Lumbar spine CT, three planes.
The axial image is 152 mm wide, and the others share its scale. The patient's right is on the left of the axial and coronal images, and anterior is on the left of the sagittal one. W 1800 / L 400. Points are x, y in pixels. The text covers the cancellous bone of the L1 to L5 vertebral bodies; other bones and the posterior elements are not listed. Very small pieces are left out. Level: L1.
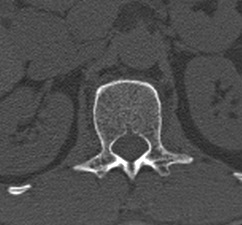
Image 1, axial: body of L1 at (122, 107).
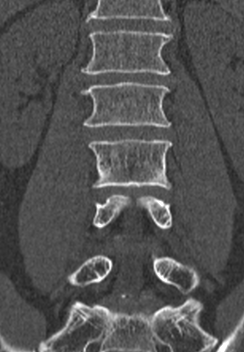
Image 2, coronal: body of L1 at (113, 51); body of L2 at (130, 104); body of L3 at (112, 156); body of L4 at (105, 213).
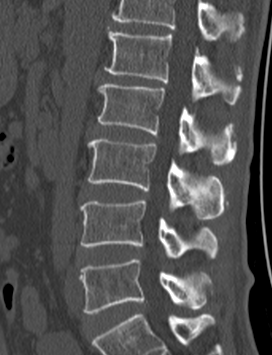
Image 3, sagittal: body of L1 at (141, 56); body of L2 at (133, 107); body of L3 at (118, 162); body of L4 at (104, 222); body of L5 at (105, 285).
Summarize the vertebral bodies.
The cancellous bone measures about 130 HU at L1, 140 HU at L2, 130 HU at L3, 120 HU at L4 and 120 HU at L5. Lordosis from the top of L1 to the bottom of L5 measures about 25°. Inside its endplates, L1 is about 25 mm high at the front, 23 mm centrally and 26 mm at the back. Heights of L4 within the cortex: about 26 mm anterior, 23 mm central, 25 mm posterior.